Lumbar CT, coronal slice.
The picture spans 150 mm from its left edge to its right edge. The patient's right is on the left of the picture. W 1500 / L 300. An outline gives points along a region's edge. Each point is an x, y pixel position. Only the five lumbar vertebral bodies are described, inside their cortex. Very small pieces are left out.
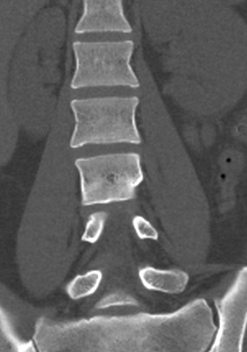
L1 body: outline (94, 42) (131, 44) (128, 67) (136, 85) (73, 84) (80, 67) (75, 46).
The L2 body is at outline (95, 98) (136, 98) (131, 120) (138, 140) (85, 141) (72, 146) (78, 125) (73, 103).
L3 body: outline (118, 154) (132, 154) (136, 158) (139, 179) (123, 189) (108, 189) (105, 193) (108, 200) (86, 202) (78, 161), with a gap at outline (110, 172) (117, 175) (117, 178) (121, 181) (120, 184) (124, 187) (107, 187) (107, 184) (105, 181) (110, 179) (105, 177).
L4 body: outline (93, 215) (101, 215) (100, 226) (98, 228) (96, 235) (88, 236) (87, 231) (95, 219).
Findings: The slice shows the L1, L2, L3 and L4 vertebral bodies.